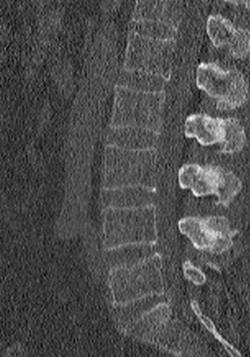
Lumbar spine CT, sagittal slice.
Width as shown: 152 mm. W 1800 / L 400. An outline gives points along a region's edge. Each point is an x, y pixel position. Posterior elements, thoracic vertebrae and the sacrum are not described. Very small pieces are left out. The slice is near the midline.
- The slice cuts through L1, L2, L3, L4 and L5.
- Trabecular attenuation: 110 HU at L1, 100 HU at L2, 90 HU at L3, 80 HU at L4 and 100 HU at L5.
Position of the L1 vertebral body: outline 132,32 139,37 174,40 168,79 139,70 123,70.
Position of the L2 vertebral body: outline 118,85 134,92 164,94 162,106 157,112 158,133 152,130 111,127.
The L3 vertebral body is at outline 108,146 119,149 155,149 156,160 154,165 148,168 148,173 154,174 154,188 106,189.
Position of the L4 vertebral body: outline 152,205 156,236 153,243 124,244 105,249 106,216 103,213 107,208 143,208.
The L5 vertebral body is at outline 154,256 159,256 162,294 149,295 131,300 124,305 116,305 110,286 111,271 115,267 133,264 140,259.